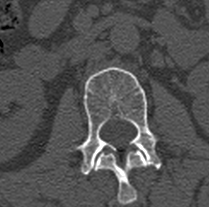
Lumbar spine CT, three planes.
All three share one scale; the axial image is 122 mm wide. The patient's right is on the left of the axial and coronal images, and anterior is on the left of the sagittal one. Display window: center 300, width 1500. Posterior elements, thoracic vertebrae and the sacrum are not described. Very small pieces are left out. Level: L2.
Image 1, axial: L2, about 130 HU.
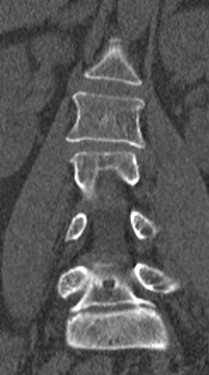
Image 2, coronal: L1, L2, L3 and L5.
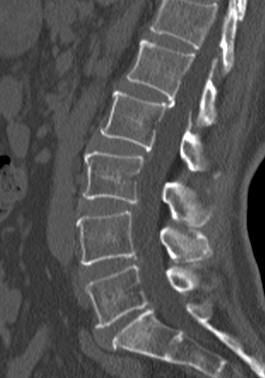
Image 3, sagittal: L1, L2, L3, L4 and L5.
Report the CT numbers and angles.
Summary: The cancellous bone measures about 130 HU at L1, 130 HU at L2, 120 HU at L3, 120 HU at L4 and 130 HU at L5. Lordosis from the top of L1 to the bottom of L5 measures about 45°. Heights of L3 within the cortex: about 25 mm anterior, 23 mm central, 25 mm posterior. Inside its endplates, L5 is about 25 mm high at the front, 21 mm centrally and 23 mm at the back.